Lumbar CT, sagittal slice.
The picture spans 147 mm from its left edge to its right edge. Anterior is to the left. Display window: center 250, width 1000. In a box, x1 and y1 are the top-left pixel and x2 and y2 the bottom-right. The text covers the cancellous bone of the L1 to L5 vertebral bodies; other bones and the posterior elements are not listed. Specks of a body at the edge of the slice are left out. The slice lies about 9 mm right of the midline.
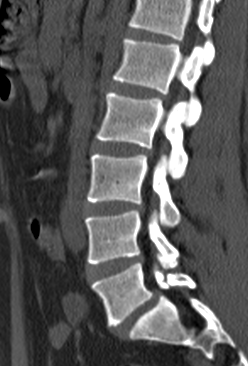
Lumbar vertebral bodies on this slice: L1, L2, L3, L4 and L5. The cancellous bone measures about 270 HU at L1, 280 HU at L2, 280 HU at L3, 280 HU at L4 and 320 HU at L5.
The L1 body is at box x1=116 y1=40 x2=178 y2=91.
Position of the L2 body: box x1=99 y1=98 x2=160 y2=147.
Position of the L3 body: box x1=91 y1=157 x2=144 y2=202.
L4 body: box x1=88 y1=213 x2=137 y2=261.
L5 body: box x1=95 y1=265 x2=148 y2=321.